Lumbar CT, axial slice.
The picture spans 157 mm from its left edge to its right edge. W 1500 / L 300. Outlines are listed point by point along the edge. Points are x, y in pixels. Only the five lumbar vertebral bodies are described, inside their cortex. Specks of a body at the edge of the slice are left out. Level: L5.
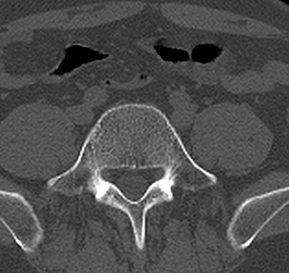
The slice cuts through the L5 vertebral body. Here it is about 57 mm across and 34 mm from front to back. The cancellous bone of L5 measures about 120 HU.
Position of the body of L5: outline 119,107 157,110 180,142 184,164 174,169 157,165 103,166 96,170 83,167 80,161 92,132 104,116.